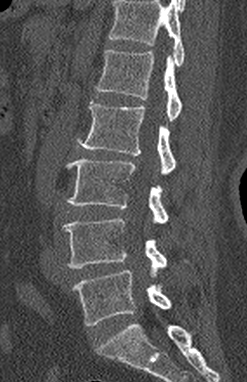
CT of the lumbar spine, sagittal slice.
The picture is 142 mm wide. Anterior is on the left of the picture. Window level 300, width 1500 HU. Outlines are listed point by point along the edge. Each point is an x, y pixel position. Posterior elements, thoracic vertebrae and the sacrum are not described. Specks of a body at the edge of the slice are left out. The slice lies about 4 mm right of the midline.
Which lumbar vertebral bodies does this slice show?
L1, L2, L3, L4 and L5.
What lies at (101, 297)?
The L5 vertebral body.
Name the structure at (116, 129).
The L2 vertebral body.
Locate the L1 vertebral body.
Outline 107,52 151,54 145,98 99,90 107,68.
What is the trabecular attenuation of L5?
The cancellous bone of L5 measures about 150 HU.